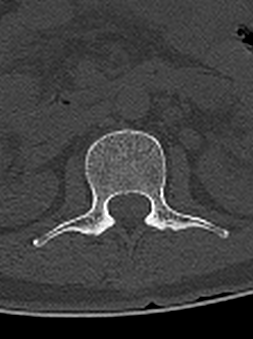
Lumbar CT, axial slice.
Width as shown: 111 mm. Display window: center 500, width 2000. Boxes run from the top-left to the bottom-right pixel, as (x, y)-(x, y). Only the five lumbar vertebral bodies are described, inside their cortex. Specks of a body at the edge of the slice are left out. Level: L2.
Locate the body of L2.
Box (88, 133)-(163, 199).
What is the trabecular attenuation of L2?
Trabecular attenuation at L2 is about 240 HU.